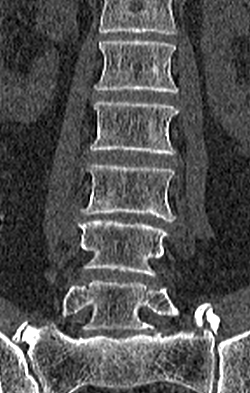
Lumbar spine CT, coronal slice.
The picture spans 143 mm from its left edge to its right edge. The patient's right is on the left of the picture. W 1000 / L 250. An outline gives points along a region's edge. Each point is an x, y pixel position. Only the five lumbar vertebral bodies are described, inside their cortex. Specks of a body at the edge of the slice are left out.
The slice shows the L1, L2, L3, L4 and L5 vertebral bodies. Trabecular attenuation: 180 HU at L1, 130 HU at L2, 110 HU at L3, 100 HU at L4 and 80 HU at L5.
L1 vertebral body: outline (104, 41) (172, 47) (169, 77) (176, 90) (99, 90) (106, 70) (106, 55) (101, 48), leaving out outline (134, 60) (141, 61) (143, 63) (143, 68) (133, 71) (131, 69) (131, 64).
L2 vertebral body: outline (98, 104) (135, 104) (173, 109) (166, 128) (166, 137) (172, 153) (119, 146) (96, 150) (94, 146) (99, 140).
The L3 vertebral body is at outline (89, 167) (169, 169) (166, 205) (172, 220) (150, 211) (86, 213) (95, 187).
L4 vertebral body: outline (89, 223) (138, 225) (158, 230) (162, 232) (162, 251) (157, 256) (145, 257) (143, 261) (146, 270) (93, 265) (99, 252) (96, 249) (87, 249) (83, 243) (83, 225), leaving out outline (116, 243) (126, 244) (127, 249) (115, 249).
The L5 vertebral body is at outline (92, 284) (137, 284) (151, 293) (164, 293) (166, 305) (159, 309) (140, 302) (134, 308) (134, 316) (142, 328) (91, 328) (97, 313) (97, 304) (94, 300) (88, 300) (83, 305) (75, 302) (71, 293) (75, 289).